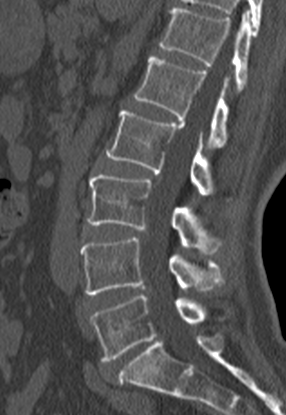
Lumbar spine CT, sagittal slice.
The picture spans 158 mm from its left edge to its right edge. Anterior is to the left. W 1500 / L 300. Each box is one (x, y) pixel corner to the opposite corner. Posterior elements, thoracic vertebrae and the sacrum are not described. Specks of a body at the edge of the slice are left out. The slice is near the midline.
{"L1 body": "box (137, 61) to (203, 114)", "L2 body": "box (109, 113) to (173, 170)", "L3 body": "box (90, 177) to (148, 228)", "L4 body": "box (84, 240) to (139, 293)", "L5 body": "box (94, 296) to (152, 358)"}
Lumbar vertebral bodies on this slice: L1, L2, L3, L4 and L5. Trabecular attenuation: 140 HU at L1, 130 HU at L2, 120 HU at L3, 110 HU at L4 and 120 HU at L5. Heights of L3 within the cortex: about 25 mm anterior, 23 mm central, 25 mm posterior.